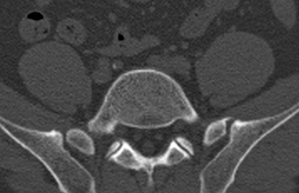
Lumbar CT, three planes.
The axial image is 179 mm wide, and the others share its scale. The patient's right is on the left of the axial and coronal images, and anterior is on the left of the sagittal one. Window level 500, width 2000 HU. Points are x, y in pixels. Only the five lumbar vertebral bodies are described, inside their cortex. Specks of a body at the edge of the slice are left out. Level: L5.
Image 1, axial: body of L5 at (141, 98).
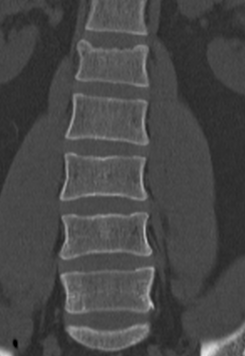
Image 2, coronal: body of L1 at (126, 66); body of L2 at (94, 117); body of L3 at (119, 175); body of L4 at (85, 234); body of L5 at (107, 289).
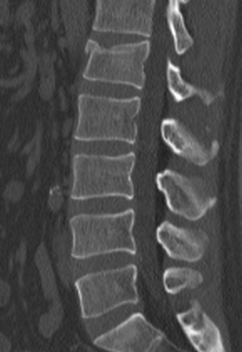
Image 3, sagittal: body of L1 at (123, 64); body of L2 at (100, 118); body of L3 at (95, 176); body of L4 at (93, 234); body of L5 at (99, 292).
Trabecular attenuation: 200 HU at L1, 170 HU at L2, 160 HU at L3, 170 HU at L4 and 190 HU at L5. Lordosis from the top of L1 to the bottom of L5 measures about 20°. Heights of L2 within the cortex: about 26 mm anterior, 23 mm central, 25 mm posterior. Inside its endplates, L3 is about 26 mm high at the front, 21 mm centrally and 24 mm at the back.